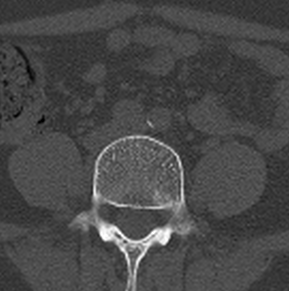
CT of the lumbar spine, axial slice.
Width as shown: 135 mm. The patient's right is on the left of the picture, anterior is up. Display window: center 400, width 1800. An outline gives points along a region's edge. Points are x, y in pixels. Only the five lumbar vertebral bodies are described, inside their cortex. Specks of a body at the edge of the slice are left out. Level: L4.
Position of the body of L4: outline 127,137 147,137 175,154 182,171 181,203 149,208 97,196 98,160 109,147.
Findings: The slice cuts through the L4 vertebral body. Cross-sectional area of the cancellous bone of L4: about 10.6 cm².